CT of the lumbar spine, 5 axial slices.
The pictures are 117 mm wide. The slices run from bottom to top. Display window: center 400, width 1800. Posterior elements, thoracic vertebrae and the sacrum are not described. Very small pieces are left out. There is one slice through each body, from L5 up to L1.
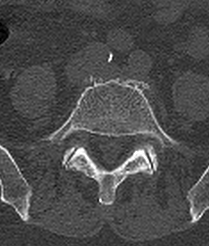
Image 1, axial: L5, about 160 HU.
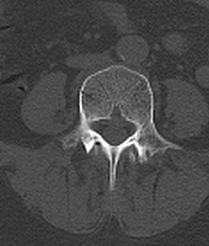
Image 2, axial: L4, about 140 HU.
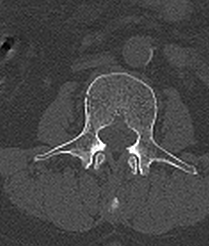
Image 3, axial: L3, about 120 HU.
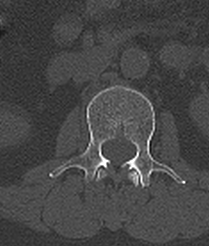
Image 4, axial: L2, about 130 HU.
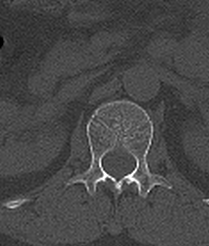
Image 5, axial: L1, about 140 HU.
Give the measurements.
- The cancellous bone measures about 130 HU at L1, 130 HU at L2, 120 HU at L3, 120 HU at L4 and 130 HU at L5.